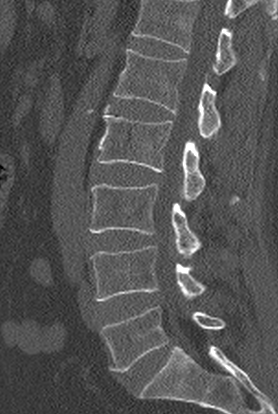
CT of the lumbar spine, sagittal slice.
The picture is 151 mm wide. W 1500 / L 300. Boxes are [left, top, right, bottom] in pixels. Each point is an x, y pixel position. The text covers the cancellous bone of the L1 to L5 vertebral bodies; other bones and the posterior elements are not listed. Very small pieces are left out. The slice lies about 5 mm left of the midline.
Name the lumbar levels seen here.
L1, L2, L3, L4 and L5.
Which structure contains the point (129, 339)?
The body of L5.
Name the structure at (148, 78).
The body of L1.
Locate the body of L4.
Box [93, 248, 155, 299].
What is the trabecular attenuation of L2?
Mean attenuation inside L2: about 100 HU.
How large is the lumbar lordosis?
Lordosis from the top of L1 to the bottom of L5 measures about 45°.